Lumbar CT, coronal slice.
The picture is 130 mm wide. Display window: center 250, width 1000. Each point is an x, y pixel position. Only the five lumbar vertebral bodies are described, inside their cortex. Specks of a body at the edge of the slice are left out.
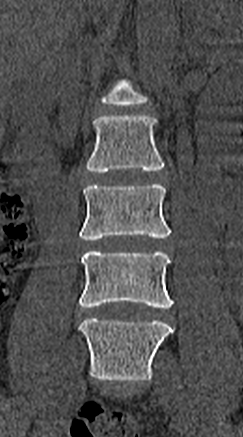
Body of L1: (123, 96).
The body of L2 is at (124, 143).
Position of the body of L3: (137, 210).
The body of L4 is at (138, 277).
Body of L5: (119, 350).
- The slice cuts through L1, L2, L3, L4 and L5.
- The cancellous bone measures about 180 HU at L2, 200 HU at L3, 220 HU at L4 and 200 HU at L5.